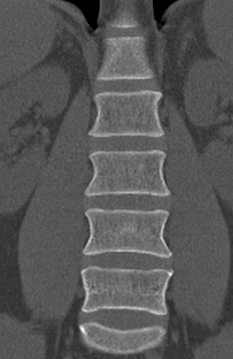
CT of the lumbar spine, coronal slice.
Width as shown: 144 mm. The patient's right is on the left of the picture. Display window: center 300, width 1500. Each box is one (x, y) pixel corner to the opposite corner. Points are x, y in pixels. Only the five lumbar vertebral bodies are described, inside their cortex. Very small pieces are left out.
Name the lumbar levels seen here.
L1, L2, L3, L4 and L5.
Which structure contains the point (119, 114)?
The L2 vertebral body.
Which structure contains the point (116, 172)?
The L3 vertebral body.
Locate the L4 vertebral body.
Box (85, 210) to (169, 257).
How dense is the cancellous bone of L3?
The cancellous bone of L3 measures about 160 HU.